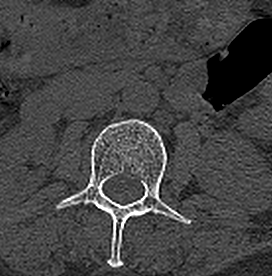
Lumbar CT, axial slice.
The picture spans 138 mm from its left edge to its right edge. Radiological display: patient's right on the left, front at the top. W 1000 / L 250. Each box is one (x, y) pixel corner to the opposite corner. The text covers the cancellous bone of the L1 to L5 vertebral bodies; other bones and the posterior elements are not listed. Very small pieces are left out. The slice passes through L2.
L2 body: box (92, 121) to (164, 189).
Findings: The L2 vertebral body is shown. The cancellous bone of L2 covers about 8.5 cm² here.